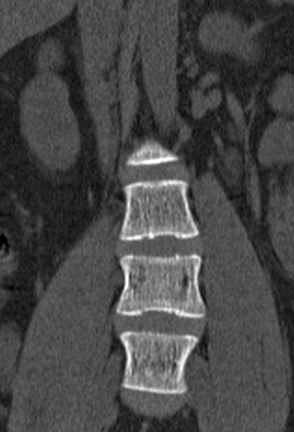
Lumbar CT, coronal slice.
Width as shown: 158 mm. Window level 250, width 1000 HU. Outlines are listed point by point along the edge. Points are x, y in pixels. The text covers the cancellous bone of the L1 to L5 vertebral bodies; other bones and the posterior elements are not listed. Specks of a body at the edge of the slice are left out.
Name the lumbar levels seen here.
L2, L3, L4 and L5.
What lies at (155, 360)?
The L5 vertebral body.
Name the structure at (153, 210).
The L3 vertebral body.
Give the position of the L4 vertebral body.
Outline 124,258 196,258 194,281 203,314 190,316 177,308 119,313 128,286.
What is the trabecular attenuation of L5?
Mean attenuation inside L5: about 200 HU.